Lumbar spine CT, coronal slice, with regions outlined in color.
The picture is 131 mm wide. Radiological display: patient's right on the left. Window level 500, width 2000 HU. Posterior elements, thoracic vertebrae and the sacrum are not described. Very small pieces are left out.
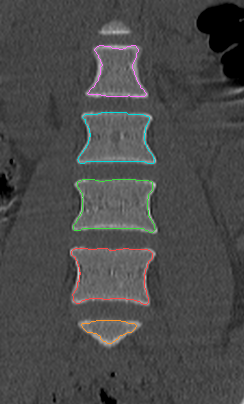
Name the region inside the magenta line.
The L1 vertebral body. The cancellous bone of L1 measures about 300 HU.
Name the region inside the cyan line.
The cancellous bone of the L2 vertebral body.
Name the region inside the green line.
The cancellous bone of the L3 vertebral body. Mean attenuation inside L3: about 290 HU.
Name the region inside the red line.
The cancellous bone of the L4 vertebral body. Mean attenuation inside L4: about 290 HU.
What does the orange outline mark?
The L5 vertebral body.